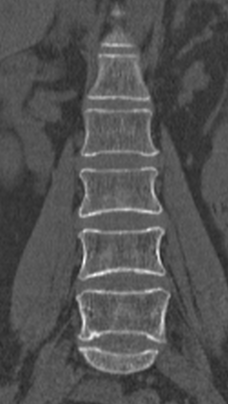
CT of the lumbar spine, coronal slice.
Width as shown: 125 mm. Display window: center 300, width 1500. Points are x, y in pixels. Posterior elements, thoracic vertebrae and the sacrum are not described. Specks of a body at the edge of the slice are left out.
The slice cuts through L1, L2, L3, L4 and L5.
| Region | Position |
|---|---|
| body of L1 | (119, 77) |
| body of L2 | (107, 131) |
| body of L3 | (105, 190) |
| body of L4 | (128, 250) |
| body of L5 | (142, 312) |